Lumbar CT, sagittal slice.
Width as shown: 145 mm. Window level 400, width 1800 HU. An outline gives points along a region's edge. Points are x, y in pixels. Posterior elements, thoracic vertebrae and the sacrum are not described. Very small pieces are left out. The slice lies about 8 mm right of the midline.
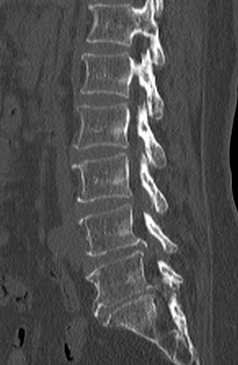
The slice shows the L1, L2, L3, L4 and L5 vertebral bodies.
Position of the L1 body: outline 85,54 127,54 131,59 127,96 118,93 83,93 89,73.
The L2 body is at outline 81,106 90,108 125,106 127,112 124,130 125,147 90,145 80,149 78,146 84,128 79,108.
The L3 body is at outline 118,155 124,155 126,159 129,196 96,198 89,203 82,203 85,180 80,165 91,160 114,158.
The L4 body is at outline 122,206 129,206 131,209 131,234 137,243 112,247 101,255 92,256 90,232 88,226 81,222 85,217 120,209.
L5 body: outline 137,252 141,253 141,270 147,284 144,294 139,294 130,303 121,303 117,306 99,303 97,282 91,277 107,261 121,260.